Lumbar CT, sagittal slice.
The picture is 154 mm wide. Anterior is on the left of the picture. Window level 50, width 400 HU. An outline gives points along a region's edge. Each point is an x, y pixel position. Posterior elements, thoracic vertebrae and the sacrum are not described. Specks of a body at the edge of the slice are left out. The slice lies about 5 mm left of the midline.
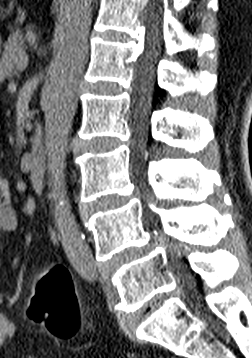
- Lumbar vertebral bodies on this slice: L1, L2, L3, L4 and L5.
- Trabecular attenuation: 140 HU at L1, 150 HU at L2, 170 HU at L3, 170 HU at L4 and 110 HU at L5.
The body of L1 is at outline 95,40 135,47 133,57 126,65 129,69 127,83 114,79 88,79 93,62.
Body of L2: outline 85,96 110,99 126,97 127,107 119,116 125,123 127,136 98,134 83,137 81,132 86,117.
Body of L3: outline 122,150 127,150 124,171 130,191 109,191 83,200 84,172 80,159.
Position of the body of L4: outline 134,202 138,202 139,224 147,239 143,243 126,244 110,253 106,259 99,259 96,231 91,226 91,220 103,213 124,210.
The body of L5 is at outline 158,251 163,254 163,264 173,285 155,290 130,310 120,307 125,300 120,286 115,281 118,273 131,264 152,257.